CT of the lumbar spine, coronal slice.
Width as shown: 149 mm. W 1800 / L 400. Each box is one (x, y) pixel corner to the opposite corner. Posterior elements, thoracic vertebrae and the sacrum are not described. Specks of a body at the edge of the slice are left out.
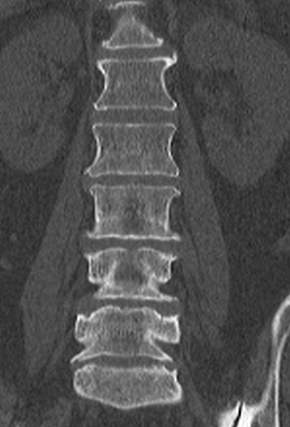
Lumbar vertebral bodies on this slice: L1, L2, L3, L4 and L5. The cancellous bone measures about 160 HU at L1, 180 HU at L2, 250 HU at L3 and 250 HU at L5.
Position of the L1 body: box (97, 60) to (173, 109).
Position of the L2 body: box (91, 124) to (177, 176).
Position of the L3 body: box (92, 184) to (175, 239).
The L4 body appears in 4 pieces; the largest 3 are at box (91, 251) to (124, 280); box (133, 287) to (162, 298); box (139, 250) to (170, 280).
L5 body: box (79, 309) to (175, 356).